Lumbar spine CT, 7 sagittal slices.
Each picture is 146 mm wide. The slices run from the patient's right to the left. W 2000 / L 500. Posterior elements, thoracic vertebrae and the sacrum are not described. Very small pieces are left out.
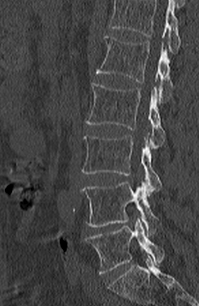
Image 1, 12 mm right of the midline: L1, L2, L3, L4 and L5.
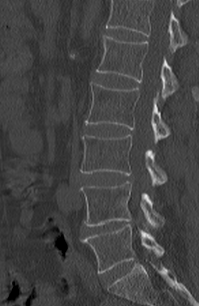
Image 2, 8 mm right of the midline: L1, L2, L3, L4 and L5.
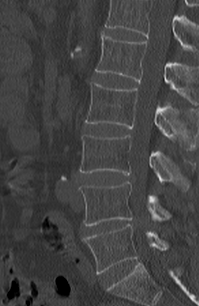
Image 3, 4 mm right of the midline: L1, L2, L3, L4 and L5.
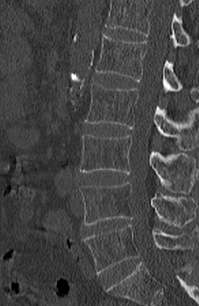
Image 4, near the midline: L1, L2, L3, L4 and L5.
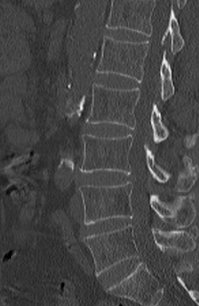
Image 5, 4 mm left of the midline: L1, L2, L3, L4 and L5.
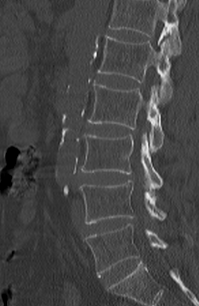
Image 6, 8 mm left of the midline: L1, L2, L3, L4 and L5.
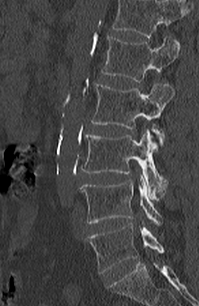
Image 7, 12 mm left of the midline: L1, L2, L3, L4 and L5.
Trabecular attenuation: 60 HU at L1, 50 HU at L2, 50 HU at L3, 50 HU at L4 and 70 HU at L5. The angle between the upper endplate of L1 and the lower endplate of L5 is about 25°. Heights of L5 within the cortex: about 27 mm anterior, 22 mm central, 24 mm posterior. Inside its endplates, L1 is about 26 mm high at the front, 22 mm centrally and 28 mm at the back.